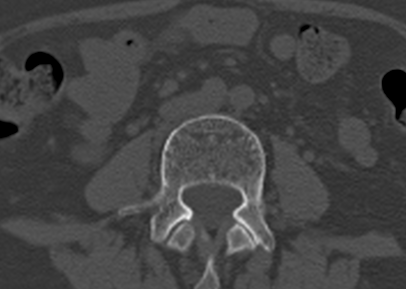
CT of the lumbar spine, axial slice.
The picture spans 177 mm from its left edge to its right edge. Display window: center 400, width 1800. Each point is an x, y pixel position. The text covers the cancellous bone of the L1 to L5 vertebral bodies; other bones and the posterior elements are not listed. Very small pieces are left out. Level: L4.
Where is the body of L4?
(218, 149).
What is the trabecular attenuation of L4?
The cancellous bone of L4 measures about 60 HU.